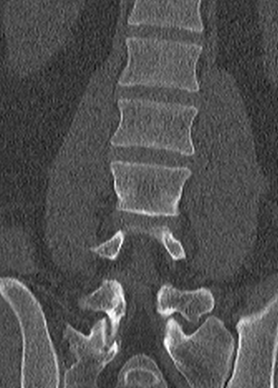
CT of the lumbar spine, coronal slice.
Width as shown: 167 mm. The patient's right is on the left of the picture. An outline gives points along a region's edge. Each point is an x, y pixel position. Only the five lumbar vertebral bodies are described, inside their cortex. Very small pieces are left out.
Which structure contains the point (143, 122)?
The L2 vertebral body.
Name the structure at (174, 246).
The L4 vertebral body.
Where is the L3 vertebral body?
Outline (118, 162) (186, 169) (191, 174) (184, 179) (173, 213) (121, 207) (113, 169).